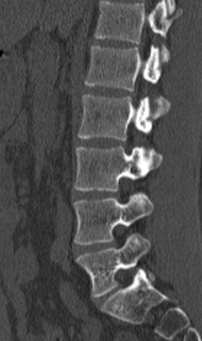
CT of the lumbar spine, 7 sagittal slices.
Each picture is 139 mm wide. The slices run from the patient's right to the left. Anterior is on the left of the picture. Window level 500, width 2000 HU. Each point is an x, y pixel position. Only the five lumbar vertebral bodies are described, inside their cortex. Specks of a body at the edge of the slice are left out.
Image 1, 12 mm right of the midline: L1 body at (116, 68); L2 body at (103, 116); L3 body at (97, 167); L4 body at (96, 217); L5 body at (102, 264).
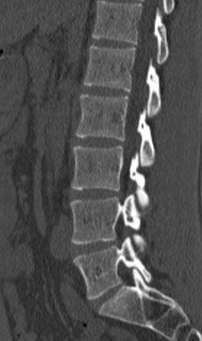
Image 2, 8 mm right of the midline: L1 body at (107, 67); L2 body at (101, 115); L3 body at (94, 167); L4 body at (94, 219); L5 body at (99, 269).
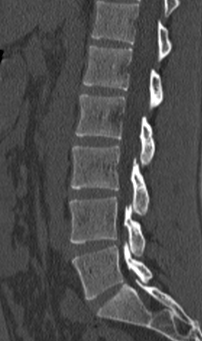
Image 3, 4 mm right of the midline: L1 body at (107, 67); L2 body at (96, 112); L3 body at (93, 167); L4 body at (93, 219); L5 body at (98, 270).
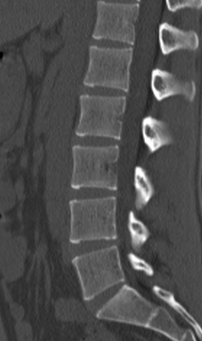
Image 4, near the midline: L1 body at (108, 67); L2 body at (99, 115); L3 body at (92, 166); L4 body at (90, 218); L5 body at (97, 270).
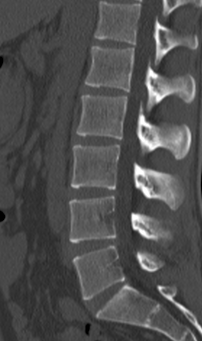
Image 5, 4 mm left of the midline: L1 body at (110, 67); L2 body at (102, 116); L3 body at (93, 166); L4 body at (89, 222); L5 body at (96, 269).
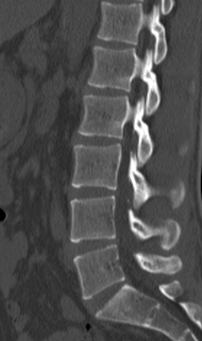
Image 6, 8 mm left of the midline: L1 body at (114, 68); L2 body at (104, 116); L3 body at (95, 166); L4 body at (90, 221); L5 body at (97, 270).
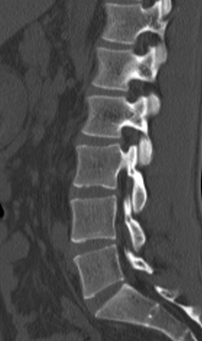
Image 7, 12 mm left of the midline: L1 body at (114, 62); L2 body at (107, 114); L3 body at (97, 166); L4 body at (92, 218); L5 body at (98, 269).
- Trabecular attenuation: 200 HU at L1, 200 HU at L2, 190 HU at L3, 190 HU at L4 and 210 HU at L5.
- Lordosis from the top of L1 to the bottom of L5 measures about 35°.
- Heights of L2 within the cortex: about 27 mm anterior, 25 mm central, 27 mm posterior.
- Heights of L1 within the cortex: about 26 mm anterior, 24 mm central, 26 mm posterior.